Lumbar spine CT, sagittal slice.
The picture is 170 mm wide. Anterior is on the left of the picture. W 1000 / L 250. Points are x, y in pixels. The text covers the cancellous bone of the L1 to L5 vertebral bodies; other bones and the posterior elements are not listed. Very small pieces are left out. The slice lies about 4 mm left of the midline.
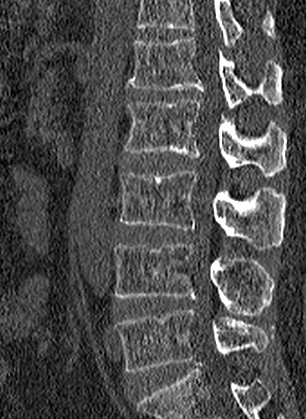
The slice cuts through L1, L2, L3, L4 and L5.
L1 body: (162, 66).
Position of the L2 body: (156, 126).
The L3 body is at (145, 200).
L4 body: (142, 271).
Position of the L5 body: (150, 341).